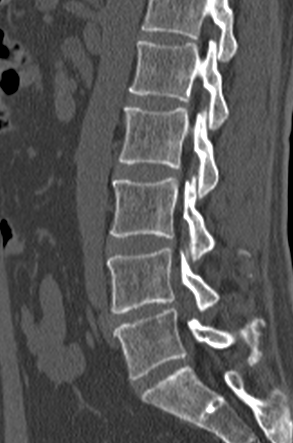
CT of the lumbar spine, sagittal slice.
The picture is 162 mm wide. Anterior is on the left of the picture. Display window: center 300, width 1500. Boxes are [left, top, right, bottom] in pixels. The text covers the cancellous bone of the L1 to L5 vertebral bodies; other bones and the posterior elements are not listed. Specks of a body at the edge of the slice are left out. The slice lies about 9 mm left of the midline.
The L1 body is at box [132, 43, 195, 99].
The L2 body is at box [122, 108, 186, 166].
L3 body: box [113, 180, 175, 236].
L4 body: box [110, 250, 171, 312].
Position of the L5 body: box [117, 312, 182, 377].
The slice shows the L1, L2, L3, L4 and L5 vertebral bodies. The cancellous bone measures about 150 HU at L1, 160 HU at L2, 130 HU at L3, 130 HU at L4 and 150 HU at L5.